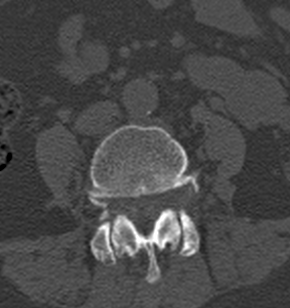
Lumbar CT, transverse slice.
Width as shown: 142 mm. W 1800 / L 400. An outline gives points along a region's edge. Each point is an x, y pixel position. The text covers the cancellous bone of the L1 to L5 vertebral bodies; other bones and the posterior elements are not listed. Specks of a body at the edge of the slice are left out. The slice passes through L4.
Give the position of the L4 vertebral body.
Outline 128,128 159,130 179,147 185,166 172,187 106,193 95,183 93,164 99,149.
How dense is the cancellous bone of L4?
Trabecular attenuation at L4 is about 180 HU.